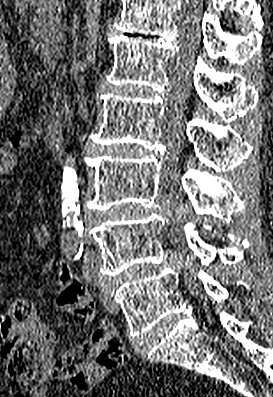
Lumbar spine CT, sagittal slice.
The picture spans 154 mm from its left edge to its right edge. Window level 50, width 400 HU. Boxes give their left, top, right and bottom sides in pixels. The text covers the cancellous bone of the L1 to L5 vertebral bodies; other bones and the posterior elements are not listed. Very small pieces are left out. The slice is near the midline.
- Lumbar vertebral bodies on this slice: L1, L2, L3, L4 and L5.
Position of the body of L1: box left=111, top=38, right=171, bottom=90.
The body of L2 is at box left=95, top=97, right=161, bottom=147.
Position of the body of L3: box left=95, top=159, right=157, bottom=208.
Body of L4: box left=95, top=217, right=161, bottom=274.
Position of the body of L5: box left=118, top=272, right=183, bottom=332.